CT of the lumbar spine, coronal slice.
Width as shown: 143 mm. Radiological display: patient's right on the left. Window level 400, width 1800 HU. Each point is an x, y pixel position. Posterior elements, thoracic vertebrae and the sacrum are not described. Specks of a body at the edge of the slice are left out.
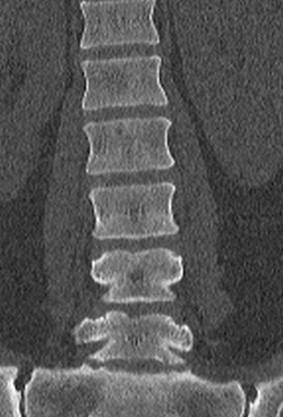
The slice cuts through L1, L2, L3, L4 and L5. Trabecular attenuation: 230 HU at L1, 270 HU at L2 and 320 HU at L3.
Position of the body of L1: (132, 80).
Position of the body of L2: (138, 143).
The body of L3 is at (112, 203).
Body of L4: (159, 262).
Body of L5: (158, 331).